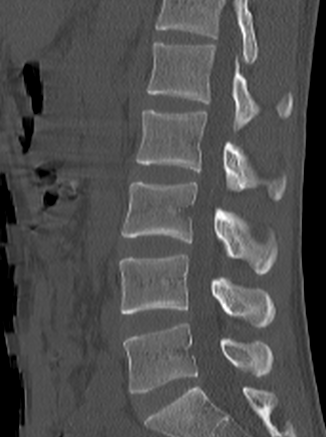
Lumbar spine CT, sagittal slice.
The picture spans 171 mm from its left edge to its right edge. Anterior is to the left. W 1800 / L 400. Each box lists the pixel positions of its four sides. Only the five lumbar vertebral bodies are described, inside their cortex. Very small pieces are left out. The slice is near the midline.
Findings: Lumbar vertebral bodies on this slice: L1, L2, L3, L4 and L5. The cancellous bone measures about 210 HU at L1, 210 HU at L2, 190 HU at L3, 210 HU at L4 and 200 HU at L5. The angle between the upper endplate of L1 and the lower endplate of L5 is about 25°.
L1 body: box left=150, top=45, right=215, bottom=97.
L2 body: box left=139, top=112, right=205, bottom=169.
Position of the L3 body: box left=123, top=182, right=196, bottom=240.
The L4 body is at box left=121, top=257, right=186, bottom=310.
The L5 body is at box left=126, top=325, right=196, bottom=390.